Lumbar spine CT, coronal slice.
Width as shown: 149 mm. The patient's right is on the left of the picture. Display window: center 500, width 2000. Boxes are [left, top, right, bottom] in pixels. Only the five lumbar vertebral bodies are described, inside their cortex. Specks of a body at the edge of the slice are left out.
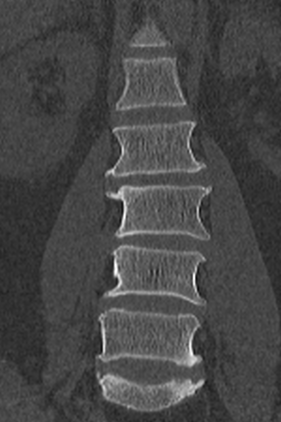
The slice cuts through L1, L2, L3, L4 and L5. The cancellous bone measures about 160 HU at L1, 190 HU at L2, 180 HU at L3, 200 HU at L4 and 200 HU at L5.
{"body of L1": "box [118, 60, 184, 109]", "body of L2": "box [114, 123, 202, 176]", "body of L3": "box [119, 187, 207, 238]", "body of L4": "box [113, 248, 202, 304]", "body of L5": "box [101, 311, 197, 361]"}